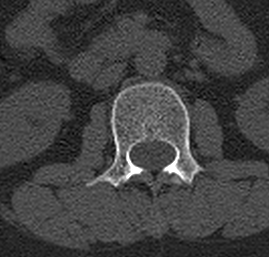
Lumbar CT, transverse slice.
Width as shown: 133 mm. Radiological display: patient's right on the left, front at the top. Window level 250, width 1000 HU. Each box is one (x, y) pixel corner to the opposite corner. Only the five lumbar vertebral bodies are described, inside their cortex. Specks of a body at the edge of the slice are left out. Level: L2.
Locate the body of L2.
Box (114, 84) to (187, 151).
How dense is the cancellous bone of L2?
The cancellous bone of L2 measures about 130 HU.